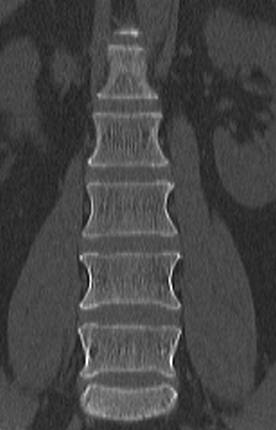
Lumbar CT, coronal slice.
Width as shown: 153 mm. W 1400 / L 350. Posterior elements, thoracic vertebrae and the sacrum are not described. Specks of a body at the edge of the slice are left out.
- Lumbar vertebral bodies on this slice: L1, L2, L3, L4 and L5.
- Trabecular attenuation: 130 HU at L1, 100 HU at L2, 110 HU at L3, 120 HU at L4 and 130 HU at L5.